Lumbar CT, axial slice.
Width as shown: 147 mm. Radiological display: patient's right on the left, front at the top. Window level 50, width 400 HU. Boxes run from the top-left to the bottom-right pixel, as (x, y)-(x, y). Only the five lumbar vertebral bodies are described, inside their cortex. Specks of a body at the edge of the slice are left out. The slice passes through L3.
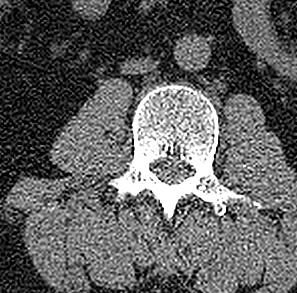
The L3 vertebral body is shown. The cancellous bone of L3 covers about 11.9 cm² here. The cancellous bone of L3 measures about 150 HU.
{"body of L3": "box (136, 87)-(216, 165)"}